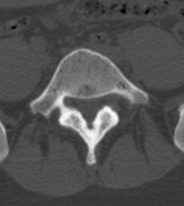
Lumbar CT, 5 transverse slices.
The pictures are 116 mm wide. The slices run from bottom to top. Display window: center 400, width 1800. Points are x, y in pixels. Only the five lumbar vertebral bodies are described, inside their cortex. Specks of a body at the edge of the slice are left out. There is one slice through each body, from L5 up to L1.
Image 1, axial: body of L5 at (83, 73).
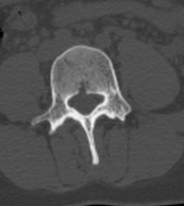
Image 2, axial: body of L4 at (81, 65).
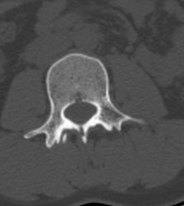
Image 3, axial: body of L3 at (72, 74).
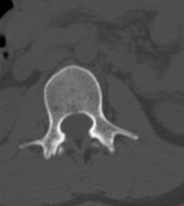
Image 4, axial: body of L2 at (74, 89).
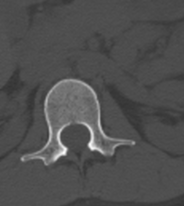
Image 5, axial: body of L1 at (70, 101).
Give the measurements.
Trabecular attenuation: 280 HU at L1, 280 HU at L2, 280 HU at L3, 280 HU at L4 and 280 HU at L5.